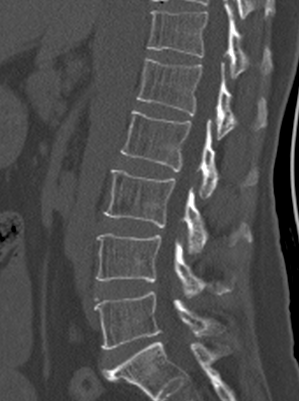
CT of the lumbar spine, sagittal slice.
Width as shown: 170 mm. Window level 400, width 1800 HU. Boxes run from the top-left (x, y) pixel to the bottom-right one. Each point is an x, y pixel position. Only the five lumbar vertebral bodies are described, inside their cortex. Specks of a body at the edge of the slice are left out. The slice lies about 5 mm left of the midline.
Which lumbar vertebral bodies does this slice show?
L1, L2, L3, L4 and L5.
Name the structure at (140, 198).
The body of L3.
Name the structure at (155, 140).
The body of L2.
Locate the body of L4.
Box (98, 235) to (158, 279).
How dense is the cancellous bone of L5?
Trabecular attenuation at L5 is about 120 HU.